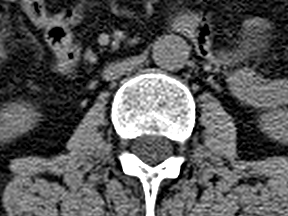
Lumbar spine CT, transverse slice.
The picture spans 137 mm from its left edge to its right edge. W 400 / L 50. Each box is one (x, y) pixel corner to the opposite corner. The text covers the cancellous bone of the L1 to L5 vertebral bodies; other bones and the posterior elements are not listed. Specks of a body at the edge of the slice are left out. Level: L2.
The slice cuts through the L2 vertebral body. It measures about 37 mm across and 29 mm from front to back on this slice. The cancellous bone of L2 measures about 160 HU.
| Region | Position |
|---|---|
| L2 body | box (115, 77) to (192, 137) |